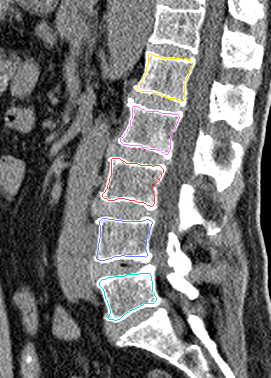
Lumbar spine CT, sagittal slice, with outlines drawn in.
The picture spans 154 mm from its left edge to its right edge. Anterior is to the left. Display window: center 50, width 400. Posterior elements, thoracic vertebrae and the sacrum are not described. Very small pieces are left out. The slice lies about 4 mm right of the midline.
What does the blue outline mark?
The cancellous bone of the L4 body.
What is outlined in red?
The L3 body.
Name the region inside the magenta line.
The cancellous bone of the L2 body.
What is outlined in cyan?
The L5 body.
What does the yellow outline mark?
The L1 body.